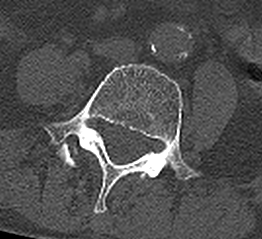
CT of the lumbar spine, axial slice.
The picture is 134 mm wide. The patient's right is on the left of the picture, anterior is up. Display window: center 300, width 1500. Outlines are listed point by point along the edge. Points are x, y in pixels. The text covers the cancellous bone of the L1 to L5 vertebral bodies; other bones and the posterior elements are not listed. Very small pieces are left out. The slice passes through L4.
The body of L4 is at outline 121,68 150,68 177,85 181,106 175,141 86,112 107,78.
The L4 vertebral body is shown. Cross-sectional area of the cancellous bone of L4: about 12.0 cm². Trabecular attenuation at L4 is about 110 HU.